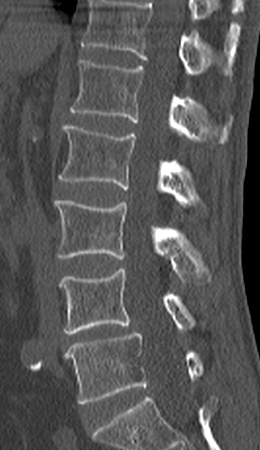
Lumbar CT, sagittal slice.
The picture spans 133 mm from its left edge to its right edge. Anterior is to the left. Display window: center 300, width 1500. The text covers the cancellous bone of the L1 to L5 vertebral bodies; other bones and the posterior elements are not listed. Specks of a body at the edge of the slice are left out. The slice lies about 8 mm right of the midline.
Lumbar vertebral bodies on this slice: L1, L2, L3, L4 and L5. The cancellous bone measures about 70 HU at L1, 90 HU at L2, 80 HU at L3, 90 HU at L4 and 120 HU at L5.